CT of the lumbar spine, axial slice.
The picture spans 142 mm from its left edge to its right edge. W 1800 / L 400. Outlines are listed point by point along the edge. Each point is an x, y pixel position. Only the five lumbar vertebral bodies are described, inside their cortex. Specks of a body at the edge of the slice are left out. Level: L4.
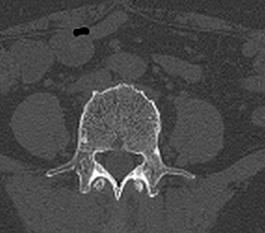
The L4 vertebral body is shown. The cancellous bone of L4 covers about 11.9 cm² here. The cancellous bone of L4 measures about 150 HU.
{"body of L4": "outline 124,85 154,106 158,117 156,156 149,158 127,149 121,138 116,138 109,149 82,156 81,125 87,106 96,94"}